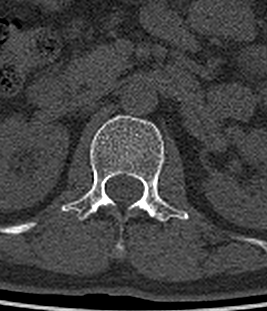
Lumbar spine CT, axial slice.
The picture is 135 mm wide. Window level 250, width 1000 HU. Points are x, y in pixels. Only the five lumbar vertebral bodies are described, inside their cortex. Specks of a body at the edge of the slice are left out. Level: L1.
The L1 vertebral body is at (124, 145).
The L1 vertebral body is shown. Cross-sectional area of the cancellous bone of L1: about 8.8 cm². Mean attenuation inside L1: about 140 HU.